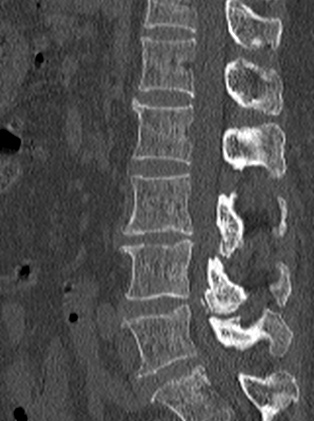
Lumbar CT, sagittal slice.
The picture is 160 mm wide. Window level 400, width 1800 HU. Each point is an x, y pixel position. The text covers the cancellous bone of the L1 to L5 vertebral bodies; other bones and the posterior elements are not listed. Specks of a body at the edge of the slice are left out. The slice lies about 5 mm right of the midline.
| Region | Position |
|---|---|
| body of L1 | (166, 67) |
| body of L2 | (161, 136) |
| body of L3 | (158, 201) |
| body of L4 | (157, 269) |
| body of L5 | (162, 338) |
Lumbar vertebral bodies on this slice: L1, L2, L3, L4 and L5. Trabecular attenuation: 180 HU at L1, 180 HU at L2, 170 HU at L3, 180 HU at L4 and 160 HU at L5.